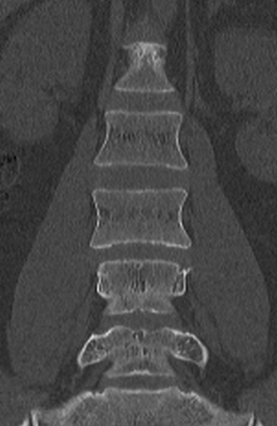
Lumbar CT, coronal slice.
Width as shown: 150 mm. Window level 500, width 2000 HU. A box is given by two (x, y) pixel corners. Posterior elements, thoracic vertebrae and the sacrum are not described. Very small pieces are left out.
The slice cuts through L1, L2, L3, L4 and L5.
L1 body: box (119, 50)-(169, 91).
Position of the L2 body: box (97, 112)-(186, 167).
The L3 body is at box (92, 190)-(189, 247).
L4 body: box (99, 261)-(184, 312).
The L5 body is at box (91, 328)-(193, 374).